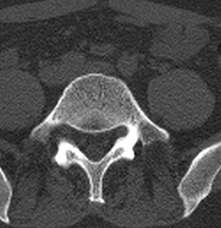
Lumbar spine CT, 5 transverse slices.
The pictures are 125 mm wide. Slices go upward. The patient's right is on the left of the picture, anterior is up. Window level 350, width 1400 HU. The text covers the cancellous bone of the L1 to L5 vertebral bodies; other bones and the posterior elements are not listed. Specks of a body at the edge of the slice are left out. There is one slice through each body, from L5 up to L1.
Image 1, axial: L5, about 280 HU.
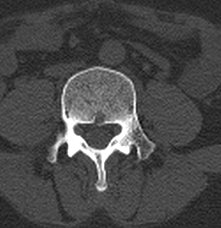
Image 2, axial: L4, about 260 HU.
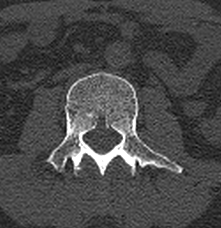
Image 3, axial: L3, about 250 HU.
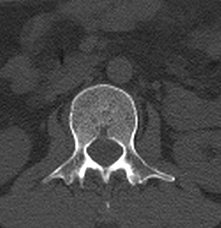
Image 4, axial: L2, about 240 HU.
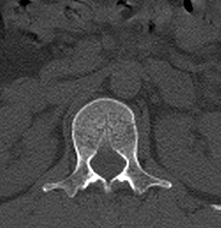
Image 5, axial: L1, about 240 HU.
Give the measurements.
- Trabecular attenuation: 230 HU at L1, 240 HU at L2, 240 HU at L3, 250 HU at L4 and 250 HU at L5.